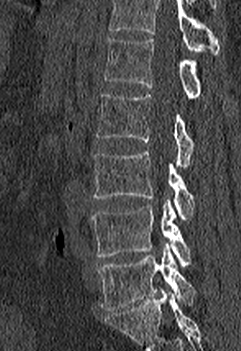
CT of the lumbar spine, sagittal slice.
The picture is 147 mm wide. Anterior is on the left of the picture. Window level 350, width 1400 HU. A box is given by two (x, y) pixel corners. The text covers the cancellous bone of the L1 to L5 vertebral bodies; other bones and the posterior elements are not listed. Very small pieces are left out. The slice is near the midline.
{"L1 vertebral body": "box (106, 41)-(152, 85)", "L2 vertebral body": "box (98, 95)-(149, 139)", "L3 vertebral body": "box (96, 154)-(151, 198)", "L4 vertebral body": "box (93, 208)-(152, 257)", "L5 vertebral body": "box (101, 257)-(154, 310)"}
The slice cuts through L1, L2, L3, L4 and L5. The cancellous bone measures about 100 HU at L1, 90 HU at L2, 100 HU at L3, 120 HU at L4 and 110 HU at L5. Lordosis from the top of L1 to the bottom of L5 measures about 20°. Inside its endplates, L4 is about 26 mm high at the front, 22 mm centrally and 24 mm at the back.